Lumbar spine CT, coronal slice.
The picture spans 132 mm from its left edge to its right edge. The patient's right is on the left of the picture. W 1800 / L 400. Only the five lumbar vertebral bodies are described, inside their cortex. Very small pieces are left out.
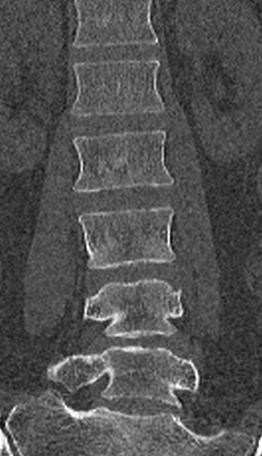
- The slice shows the L1, L2, L3, L4 and L5 vertebral bodies.
- Trabecular attenuation: 150 HU at L1, 150 HU at L2, 180 HU at L3, 160 HU at L4 and 140 HU at L5.